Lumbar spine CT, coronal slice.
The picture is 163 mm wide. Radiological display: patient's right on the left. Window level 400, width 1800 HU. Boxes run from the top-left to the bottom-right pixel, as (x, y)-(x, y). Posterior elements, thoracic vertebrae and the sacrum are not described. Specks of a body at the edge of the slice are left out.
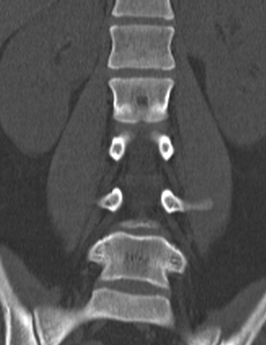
The L1 body is at box (110, 26)-(173, 68).
The L2 body is at box (111, 78)-(171, 121).
L5 body: box (95, 235)-(180, 285).
The slice cuts through L1, L2 and L5. The cancellous bone measures about 260 HU at L1, 340 HU at L2 and 270 HU at L5.